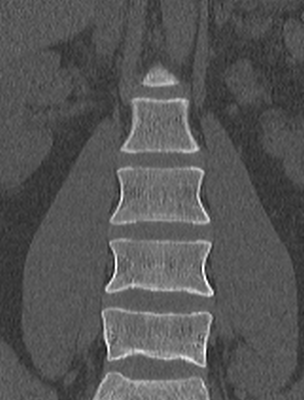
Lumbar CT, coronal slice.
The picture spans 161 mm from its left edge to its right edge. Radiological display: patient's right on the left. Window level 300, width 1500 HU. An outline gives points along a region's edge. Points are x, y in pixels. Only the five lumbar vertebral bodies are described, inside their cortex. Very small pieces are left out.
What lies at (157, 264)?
The body of L4.
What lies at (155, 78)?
The body of L1.
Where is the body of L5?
Outline 107,310 155,318 208,314 203,363 184,352 152,352 147,348 126,348 124,355 110,356.
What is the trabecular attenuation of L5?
Mean attenuation inside L5: about 190 HU.